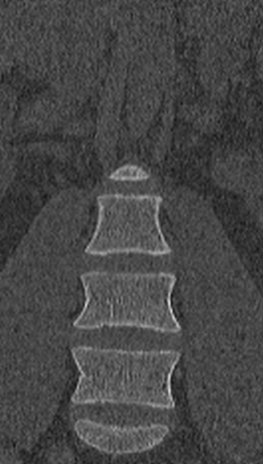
Lumbar CT, coronal slice.
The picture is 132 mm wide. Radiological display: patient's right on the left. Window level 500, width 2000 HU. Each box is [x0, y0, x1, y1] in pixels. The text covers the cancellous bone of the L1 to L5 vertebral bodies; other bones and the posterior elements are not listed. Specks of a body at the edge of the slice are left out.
- The slice cuts through L2, L3, L4 and L5.
- The cancellous bone measures about 180 HU at L3, 200 HU at L4 and 190 HU at L5.
Body of L2: box [117, 170, 142, 179].
Position of the body of L3: box [89, 196, 167, 252].
Position of the body of L4: box [77, 276, 177, 330].
Position of the body of L5: box [73, 349, 178, 405].